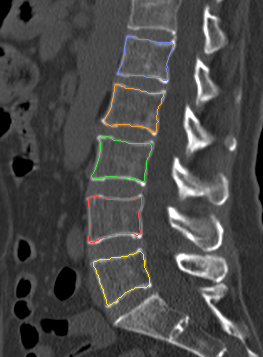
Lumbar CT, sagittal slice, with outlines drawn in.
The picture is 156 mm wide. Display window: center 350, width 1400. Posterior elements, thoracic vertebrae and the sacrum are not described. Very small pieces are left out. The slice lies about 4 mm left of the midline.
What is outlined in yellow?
The body of L5.
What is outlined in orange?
The body of L2. The cancellous bone of L2 measures about 90 HU.
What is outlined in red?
The cancellous bone of the body of L4.
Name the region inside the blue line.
The body of L1. Trabecular attenuation at L1 is about 130 HU.
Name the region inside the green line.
The body of L3. Mean attenuation inside L3: about 100 HU.